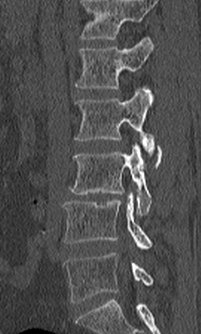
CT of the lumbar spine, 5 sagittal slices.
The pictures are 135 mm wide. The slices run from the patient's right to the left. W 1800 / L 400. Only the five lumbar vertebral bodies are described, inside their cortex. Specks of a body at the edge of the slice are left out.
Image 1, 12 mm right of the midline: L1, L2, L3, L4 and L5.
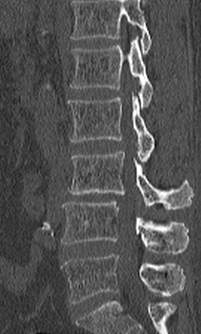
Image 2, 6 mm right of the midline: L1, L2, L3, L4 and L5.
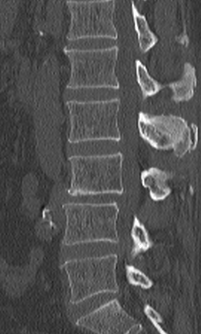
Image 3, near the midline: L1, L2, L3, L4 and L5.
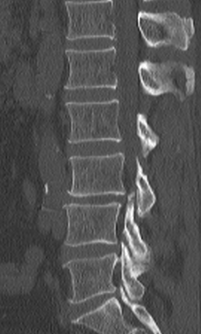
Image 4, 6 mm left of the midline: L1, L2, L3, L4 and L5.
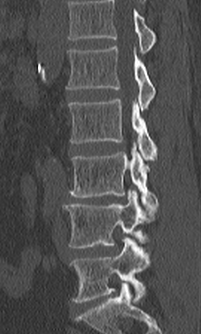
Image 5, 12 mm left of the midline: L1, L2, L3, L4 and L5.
The cancellous bone measures about 120 HU at L1, 110 HU at L2, 110 HU at L3, 100 HU at L4 and 100 HU at L5. The angle between the upper endplate of L1 and the lower endplate of L5 is about 15°. Heights of L5 within the cortex: about 29 mm anterior, 23 mm central, 24 mm posterior. Inside its endplates, L2 is about 27 mm high at the front, 23 mm centrally and 25 mm at the back.